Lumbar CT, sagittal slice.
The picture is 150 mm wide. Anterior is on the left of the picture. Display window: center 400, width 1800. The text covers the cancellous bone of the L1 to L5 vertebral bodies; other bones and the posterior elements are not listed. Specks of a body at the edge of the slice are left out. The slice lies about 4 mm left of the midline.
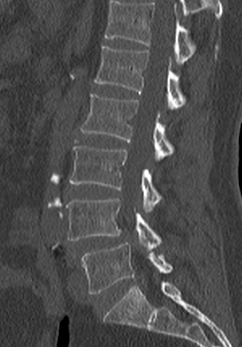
Findings: The slice shows the L1, L2, L3, L4 and L5 vertebral bodies. Lordosis from the top of L1 to the bottom of L5 measures about 25°.